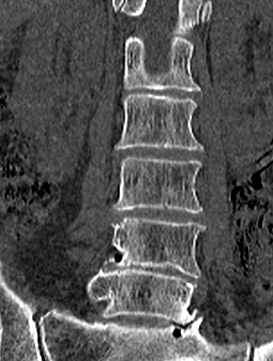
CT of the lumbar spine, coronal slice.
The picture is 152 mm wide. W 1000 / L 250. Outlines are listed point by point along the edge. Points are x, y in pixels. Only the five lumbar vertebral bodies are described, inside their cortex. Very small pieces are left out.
Findings: Lumbar vertebral bodies on this slice: L1, L2, L3, L4 and L5. The cancellous bone measures about 140 HU at L2, 110 HU at L3, 110 HU at L4 and 200 HU at L5.
L1 vertebral body, in 2 parts: outline (132, 40) (136, 40) (141, 45) (141, 73) (144, 78) (151, 83) (150, 87) (128, 87) (127, 51) (129, 43); outline (178, 41) (190, 45) (188, 72) (190, 80) (196, 89) (159, 87) (173, 71) (174, 46).
The L2 vertebral body is at outline (132, 96) (155, 101) (192, 102) (194, 107) (190, 112) (188, 126) (200, 149) (170, 145) (122, 147) (127, 124) (127, 101), with a gap at outline (153, 115) (159, 115) (163, 117) (165, 125) (152, 128) (149, 124) (149, 120) (150, 117).
The L3 vertebral body is at outline (128, 159) (198, 163) (192, 189) (199, 211) (146, 206) (120, 210) (123, 167), with a gap at outline (154, 181) (159, 181) (162, 186) (160, 188) (154, 188) (153, 187).
L4 vertebral body: outline (128, 220) (202, 226) (193, 244) (197, 274) (167, 262) (124, 265) (128, 252) (115, 240) (117, 226), with a gap at outline (144, 240) (155, 242) (157, 244) (157, 249) (145, 251) (142, 248) (142, 241).
The L5 vertebral body is at outline (128, 271) (185, 281) (190, 294) (182, 310) (172, 318) (131, 314) (107, 317) (113, 298) (101, 295) (96, 282) (101, 275), with a gap at outline (143, 291) (150, 292) (151, 297) (138, 296) (139, 292).